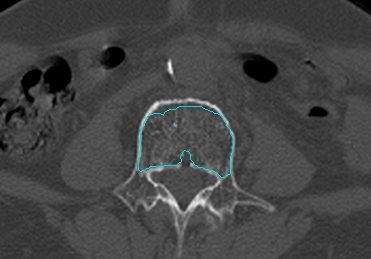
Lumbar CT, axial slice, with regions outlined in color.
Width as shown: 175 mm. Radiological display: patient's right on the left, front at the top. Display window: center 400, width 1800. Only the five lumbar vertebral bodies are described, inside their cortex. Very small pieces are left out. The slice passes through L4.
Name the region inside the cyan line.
The L4 body.